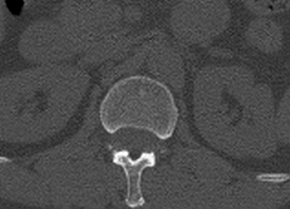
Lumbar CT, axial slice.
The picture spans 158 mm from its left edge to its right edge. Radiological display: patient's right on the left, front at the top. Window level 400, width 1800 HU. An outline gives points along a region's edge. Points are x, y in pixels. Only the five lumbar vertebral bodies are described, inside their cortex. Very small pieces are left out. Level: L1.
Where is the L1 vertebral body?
Outline 132,78 151,80 170,94 176,119 168,136 131,124 113,130 104,125 103,102 118,84.
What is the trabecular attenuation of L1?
Trabecular attenuation at L1 is about 120 HU.